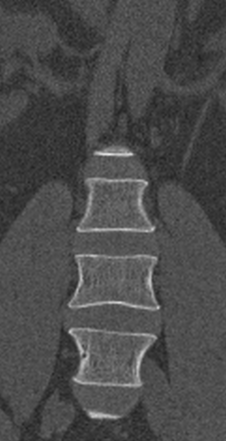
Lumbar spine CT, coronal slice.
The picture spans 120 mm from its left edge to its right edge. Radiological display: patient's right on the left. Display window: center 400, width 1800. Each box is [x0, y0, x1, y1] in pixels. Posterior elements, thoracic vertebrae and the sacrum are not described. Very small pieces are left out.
The L3 vertebral body is at box [80, 180, 150, 230].
Position of the L4 vertebral body: box [71, 256, 157, 309].
The L5 vertebral body is at box [73, 330, 153, 386].
- The slice shows the L3, L4 and L5 vertebral bodies.